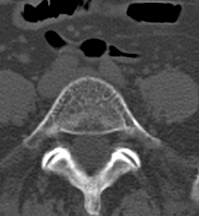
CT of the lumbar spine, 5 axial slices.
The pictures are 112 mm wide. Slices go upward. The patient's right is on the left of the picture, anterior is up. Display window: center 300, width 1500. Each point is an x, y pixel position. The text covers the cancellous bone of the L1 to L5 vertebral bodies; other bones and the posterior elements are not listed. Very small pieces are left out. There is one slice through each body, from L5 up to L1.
Image 1, axial: L5 body at (86, 106).
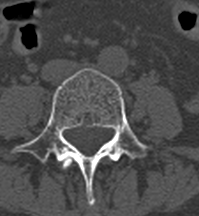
Image 2, axial: L4 body at (89, 97).
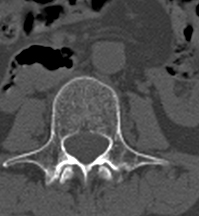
Image 3, axial: L3 body at (83, 103).
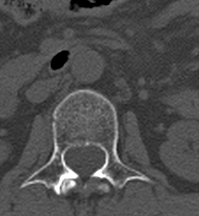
Image 4, axial: L2 body at (84, 117).
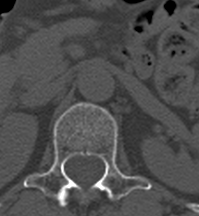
Image 5, axial: L1 body at (89, 129).
Summary: Trabecular attenuation: 110 HU at L1, 80 HU at L2, 100 HU at L3, 100 HU at L4 and 100 HU at L5.